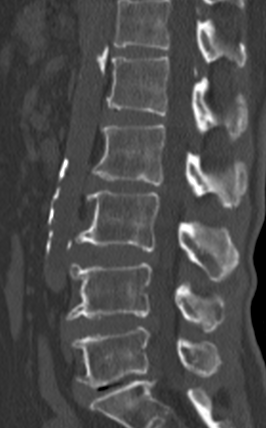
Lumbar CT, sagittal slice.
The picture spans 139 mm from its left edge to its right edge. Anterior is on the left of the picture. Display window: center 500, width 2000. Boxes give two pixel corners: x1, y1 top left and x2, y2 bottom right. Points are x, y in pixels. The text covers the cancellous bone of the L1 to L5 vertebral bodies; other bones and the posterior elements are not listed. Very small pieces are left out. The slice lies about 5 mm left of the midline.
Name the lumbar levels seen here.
L1, L2, L3, L4 and L5.
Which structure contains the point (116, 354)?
The body of L5.
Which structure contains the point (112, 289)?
The body of L4.
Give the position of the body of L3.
Box x1=87 y1=192 x2=156 y2=248.
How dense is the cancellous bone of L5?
Trabecular attenuation at L5 is about 150 HU.